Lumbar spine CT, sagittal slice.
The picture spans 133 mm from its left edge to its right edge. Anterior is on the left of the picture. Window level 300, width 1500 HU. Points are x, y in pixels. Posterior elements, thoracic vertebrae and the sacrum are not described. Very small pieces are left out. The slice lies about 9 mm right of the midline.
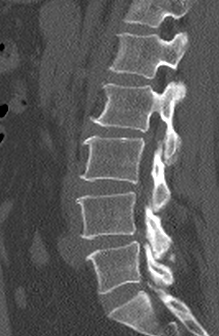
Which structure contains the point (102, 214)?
The L4 body.
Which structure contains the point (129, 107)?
The L2 body.
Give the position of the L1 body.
(140, 54).
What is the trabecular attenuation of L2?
Mean attenuation inside L2: about 130 HU.